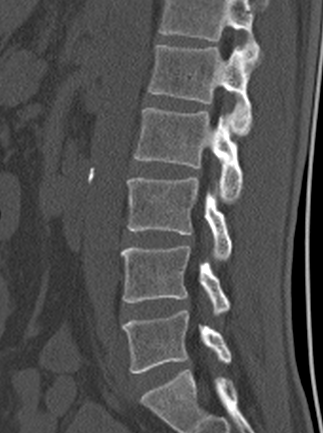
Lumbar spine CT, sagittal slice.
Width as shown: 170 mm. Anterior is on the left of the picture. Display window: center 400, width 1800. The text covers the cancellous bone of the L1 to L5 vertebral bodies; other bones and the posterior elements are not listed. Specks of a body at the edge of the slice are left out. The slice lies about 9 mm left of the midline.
- Lumbar vertebral bodies on this slice: L1, L2, L3, L4 and L5.
- Trabecular attenuation: 160 HU at L1, 180 HU at L2, 180 HU at L3, 160 HU at L4 and 150 HU at L5.